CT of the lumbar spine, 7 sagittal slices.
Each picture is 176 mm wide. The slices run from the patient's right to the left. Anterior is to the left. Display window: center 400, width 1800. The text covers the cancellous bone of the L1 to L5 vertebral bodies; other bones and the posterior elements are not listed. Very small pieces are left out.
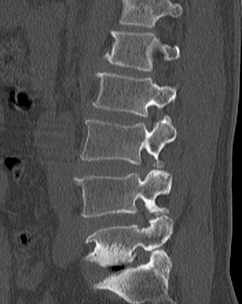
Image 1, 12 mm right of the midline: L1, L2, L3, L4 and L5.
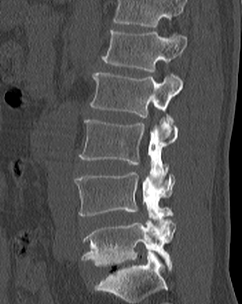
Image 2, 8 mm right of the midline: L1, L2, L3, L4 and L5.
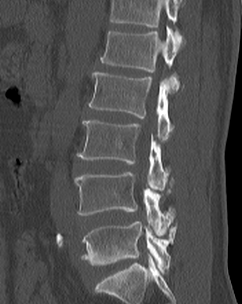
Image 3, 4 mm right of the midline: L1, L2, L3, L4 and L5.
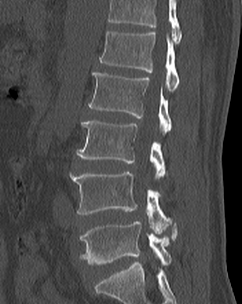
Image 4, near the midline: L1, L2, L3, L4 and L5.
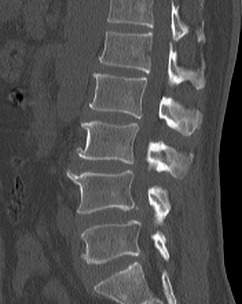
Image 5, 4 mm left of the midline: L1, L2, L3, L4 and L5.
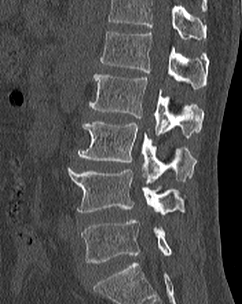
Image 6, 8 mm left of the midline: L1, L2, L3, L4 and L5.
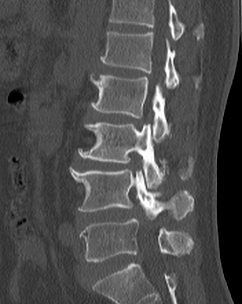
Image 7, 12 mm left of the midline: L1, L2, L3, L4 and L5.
The cancellous bone measures about 170 HU at L1, 160 HU at L2, 150 HU at L3, 140 HU at L4 and 170 HU at L5. The angle between the upper endplate of L1 and the lower endplate of L5 is about 15°. Heights of L5 within the cortex: about 25 mm anterior, 20 mm central, 22 mm posterior. Inside its endplates, L3 is about 27 mm high at the front, 23 mm centrally and 27 mm at the back.